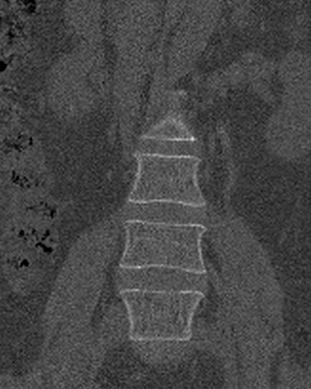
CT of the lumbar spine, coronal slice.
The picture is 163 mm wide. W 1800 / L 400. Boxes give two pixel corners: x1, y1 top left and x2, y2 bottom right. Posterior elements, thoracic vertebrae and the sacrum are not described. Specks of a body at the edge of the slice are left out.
- The slice shows the L2, L3, L4 and L5 vertebral bodies.
- The cancellous bone measures about 110 HU at L3, 110 HU at L4 and 100 HU at L5.
The L2 vertebral body is at box x1=148 y1=121 x2=190 y2=140.
Position of the L3 vertebral body: box x1=131 y1=154 x2=203 y2=205.
Position of the L4 vertebral body: box x1=121 y1=222 x2=203 y2=272.
The L5 vertebral body is at box x1=122 y1=291 x2=202 y2=339.